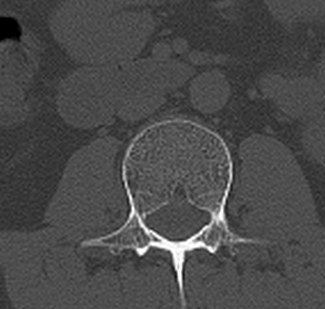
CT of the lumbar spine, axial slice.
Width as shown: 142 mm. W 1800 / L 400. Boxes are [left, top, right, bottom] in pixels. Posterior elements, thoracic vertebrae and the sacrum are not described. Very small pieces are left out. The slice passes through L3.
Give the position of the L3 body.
Box [125, 121, 229, 214].
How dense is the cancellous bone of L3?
The cancellous bone of L3 measures about 100 HU.